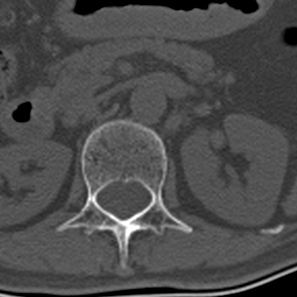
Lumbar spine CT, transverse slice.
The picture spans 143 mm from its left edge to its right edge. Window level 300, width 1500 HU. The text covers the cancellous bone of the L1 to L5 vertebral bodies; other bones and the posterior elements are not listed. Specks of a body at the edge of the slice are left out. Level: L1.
The L1 vertebral body is shown. Here it is about 38 mm across and 34 mm from front to back. Mean attenuation inside L1: about 60 HU.